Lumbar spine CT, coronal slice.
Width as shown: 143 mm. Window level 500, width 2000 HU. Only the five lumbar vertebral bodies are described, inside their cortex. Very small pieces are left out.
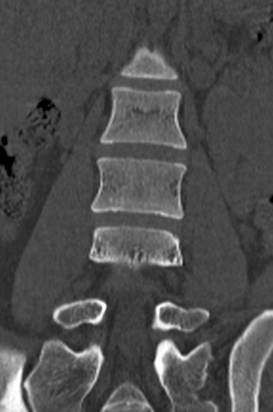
Lumbar vertebral bodies on this slice: L1, L2, L3 and L4. Trabecular attenuation: 250 HU at L2, 260 HU at L3 and 320 HU at L4.